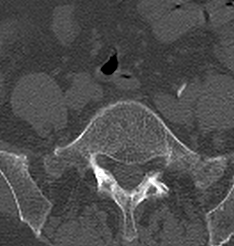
Lumbar CT, 5 axial slices.
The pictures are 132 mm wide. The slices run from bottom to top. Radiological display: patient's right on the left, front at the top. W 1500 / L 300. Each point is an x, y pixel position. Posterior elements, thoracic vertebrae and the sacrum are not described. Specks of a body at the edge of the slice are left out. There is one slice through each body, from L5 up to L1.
Image 1, axial: L5 body at (128, 132).
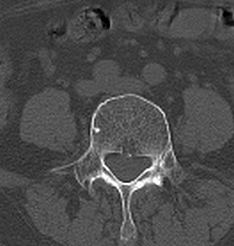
Image 2, axial: L4 body at (131, 124).
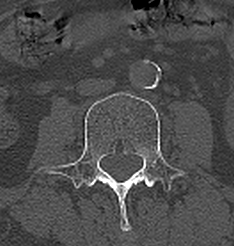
Image 3, axial: L3 body at (122, 120).
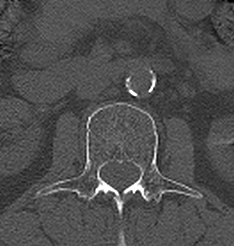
Image 4, axial: L2 body at (123, 132).
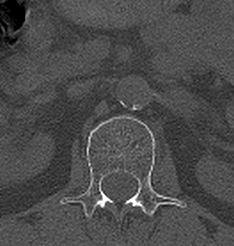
Image 5, axial: L1 body at (125, 143).
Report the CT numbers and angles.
Summary: The cancellous bone measures about 60 HU at L1, 50 HU at L2, 50 HU at L3, 50 HU at L4 and 70 HU at L5.